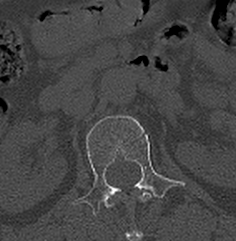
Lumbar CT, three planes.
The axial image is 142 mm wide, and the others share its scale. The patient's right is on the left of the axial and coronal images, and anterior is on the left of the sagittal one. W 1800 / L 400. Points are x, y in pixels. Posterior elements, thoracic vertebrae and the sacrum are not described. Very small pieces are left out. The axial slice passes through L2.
Image 1, axial: L2 vertebral body at (119, 136).
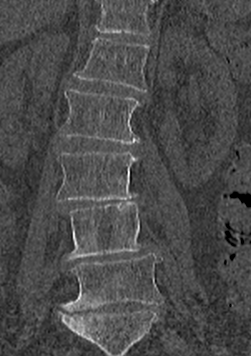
Image 2, coronal: L1 vertebral body at (113, 61); L2 vertebral body at (103, 116); L3 vertebral body at (80, 170); L4 vertebral body at (125, 223); L5 vertebral body at (127, 279).
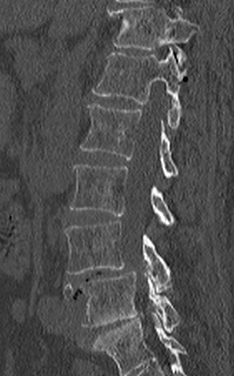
Image 3, sagittal: L1 vertebral body at (127, 76); L2 vertebral body at (111, 130); L3 vertebral body at (95, 188); L4 vertebral body at (90, 245); L5 vertebral body at (107, 299).
The cancellous bone measures about 100 HU at L1, 80 HU at L2, 80 HU at L3, 80 HU at L4 and 100 HU at L5. The angle between the upper endplate of L1 and the lower endplate of L5 is about 25°. The coronal angle between L1 and L4 is about 16°. Heights of L3 within the cortex: about 27 mm anterior, 24 mm central, 28 mm posterior. Heights of L2 within the cortex: about 28 mm anterior, 24 mm central, 28 mm posterior.